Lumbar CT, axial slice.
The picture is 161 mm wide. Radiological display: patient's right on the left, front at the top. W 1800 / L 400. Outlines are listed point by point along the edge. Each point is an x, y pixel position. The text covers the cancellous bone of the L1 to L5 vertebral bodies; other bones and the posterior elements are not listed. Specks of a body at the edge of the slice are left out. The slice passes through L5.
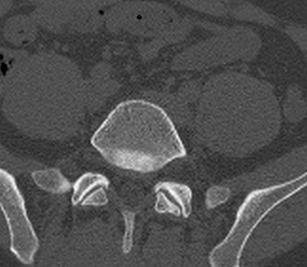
Findings: The slice cuts through the L5 vertebral body. The cancellous bone of L5 covers about 9.0 cm² here. Mean attenuation inside L5: about 220 HU.
The L5 vertebral body is at outline (138, 103) (163, 113) (179, 141) (179, 154) (163, 162) (161, 156) (144, 151) (103, 153) (95, 146) (95, 136) (110, 116) (124, 104).